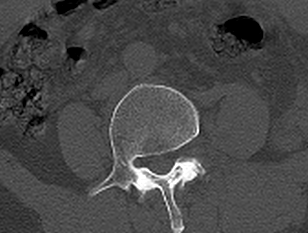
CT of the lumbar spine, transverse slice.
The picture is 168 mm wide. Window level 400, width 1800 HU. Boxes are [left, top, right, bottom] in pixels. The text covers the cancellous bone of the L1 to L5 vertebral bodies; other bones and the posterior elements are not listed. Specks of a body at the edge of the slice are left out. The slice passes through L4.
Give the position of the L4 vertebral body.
Box [111, 85, 197, 163].
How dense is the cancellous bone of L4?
The cancellous bone of L4 measures about 160 HU.